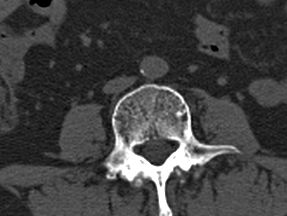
Lumbar spine CT, three planes.
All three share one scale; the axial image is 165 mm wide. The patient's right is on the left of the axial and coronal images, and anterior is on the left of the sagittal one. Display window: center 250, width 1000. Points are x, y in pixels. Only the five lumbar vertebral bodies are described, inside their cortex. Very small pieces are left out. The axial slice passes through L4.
Image 1, axial: body of L4 at (151, 108).
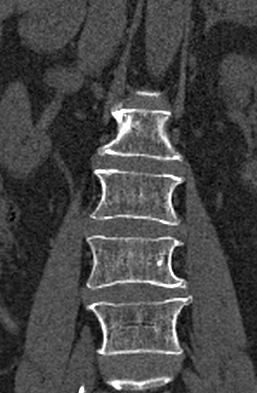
Image 2, coronal: body of L2 at (143, 137); body of L3 at (147, 196); body of L4 at (115, 259); body of L5 at (130, 326).
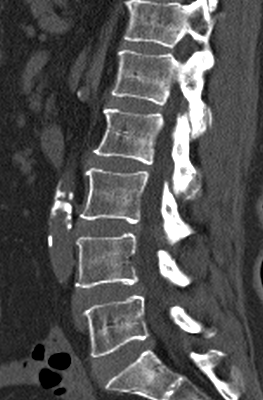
Image 3, sagittal: body of L1 at (142, 76); body of L2 at (129, 135); body of L3 at (112, 195); body of L4 at (101, 259); body of L5 at (112, 323).
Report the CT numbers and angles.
The cancellous bone measures about 160 HU at L1, 150 HU at L2, 140 HU at L3, 140 HU at L4 and 150 HU at L5. The angle between the upper endplate of L1 and the lower endplate of L5 is about 35°. Heights of L4 within the cortex: about 28 mm anterior, 23 mm central, 26 mm posterior. Inside its endplates, L5 is about 28 mm high at the front, 21 mm centrally and 22 mm at the back.